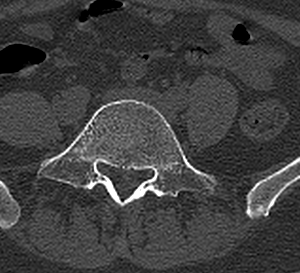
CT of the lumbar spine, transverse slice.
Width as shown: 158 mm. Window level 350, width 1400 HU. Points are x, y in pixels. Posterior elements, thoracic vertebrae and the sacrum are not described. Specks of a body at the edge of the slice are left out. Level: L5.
The slice cuts through the L5 vertebral body. It measures about 54 mm across and 35 mm from front to back on this slice.
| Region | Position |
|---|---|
| L5 body | (126, 134) |